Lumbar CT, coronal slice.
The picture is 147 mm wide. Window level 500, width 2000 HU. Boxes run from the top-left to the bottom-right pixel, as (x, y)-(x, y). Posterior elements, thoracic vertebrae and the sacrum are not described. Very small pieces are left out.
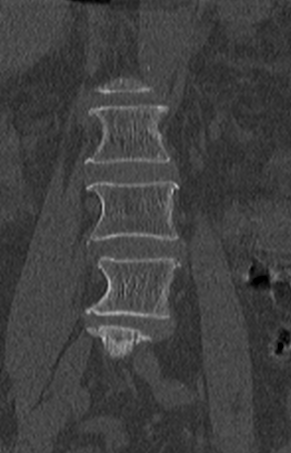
Position of the L1 vertebral body: box (107, 83)-(145, 92).
The L2 vertebral body is at box (93, 106)-(167, 162).
Position of the L3 vertebral body: box (92, 183)-(175, 241).
The L4 vertebral body is at box (96, 258)-(173, 318).
The L5 vertebral body is at box (92, 328)-(137, 346).
- The slice cuts through L1, L2, L3, L4 and L5.
- Trabecular attenuation: 70 HU at L2, 60 HU at L3 and 110 HU at L4.